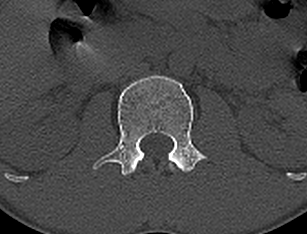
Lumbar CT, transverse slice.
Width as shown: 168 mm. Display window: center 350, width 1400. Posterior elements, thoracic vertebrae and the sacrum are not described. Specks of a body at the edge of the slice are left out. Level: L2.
Findings: The L2 vertebral body is shown. It measures about 39 mm across and 32 mm from front to back on this slice. The cancellous bone of L2 measures about 180 HU.